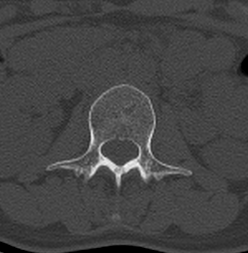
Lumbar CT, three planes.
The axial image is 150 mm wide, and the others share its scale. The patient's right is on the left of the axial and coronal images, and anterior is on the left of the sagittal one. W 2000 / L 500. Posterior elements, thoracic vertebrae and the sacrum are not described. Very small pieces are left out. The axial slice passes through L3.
Image 1, axial: L3, about 150 HU.
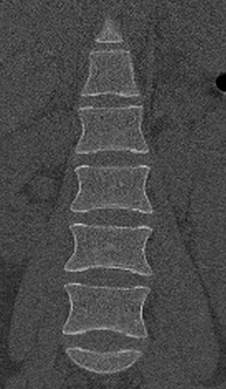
Image 2, coronal: L1, L2, L3, L4 and L5.
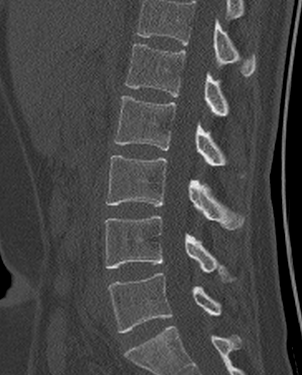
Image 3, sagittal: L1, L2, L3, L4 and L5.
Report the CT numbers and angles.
Summary: Trabecular attenuation: 150 HU at L1, 160 HU at L2, 160 HU at L3, 160 HU at L4 and 170 HU at L5. Lordosis from the top of L1 to the bottom of L5 measures about 35°. Heights of L3 within the cortex: about 28 mm anterior, 23 mm central, 26 mm posterior. Inside its endplates, L5 is about 28 mm high at the front, 20 mm centrally and 23 mm at the back.